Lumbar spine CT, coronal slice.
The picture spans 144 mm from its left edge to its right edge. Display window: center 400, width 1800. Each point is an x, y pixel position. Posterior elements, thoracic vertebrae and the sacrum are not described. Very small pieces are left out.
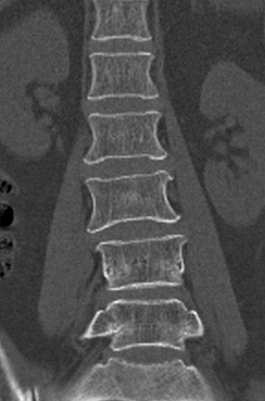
Lumbar vertebral bodies on this slice: L1, L2, L3, L4 and L5. Trabecular attenuation: 130 HU at L1, 120 HU at L2, 140 HU at L3, 180 HU at L4 and 140 HU at L5.
L1 vertebral body: (115, 74).
The L2 vertebral body is at (125, 135).
Position of the L3 vertebral body: (143, 196).
The L4 vertebral body is at (122, 261).
L5 vertebral body: (133, 323).